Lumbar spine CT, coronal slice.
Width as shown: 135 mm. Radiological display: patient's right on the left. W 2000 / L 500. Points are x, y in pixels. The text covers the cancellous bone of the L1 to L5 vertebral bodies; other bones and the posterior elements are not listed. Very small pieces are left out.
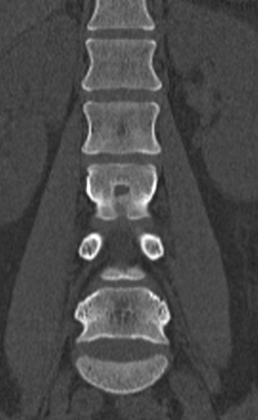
{"L1 vertebral body": "(121, 62)", "L2 vertebral body": "(116, 126)", "L3 vertebral body": "(140, 176)", "L5 vertebral body": "(139, 321)"}
Lumbar vertebral bodies on this slice: L1, L2, L3 and L5.